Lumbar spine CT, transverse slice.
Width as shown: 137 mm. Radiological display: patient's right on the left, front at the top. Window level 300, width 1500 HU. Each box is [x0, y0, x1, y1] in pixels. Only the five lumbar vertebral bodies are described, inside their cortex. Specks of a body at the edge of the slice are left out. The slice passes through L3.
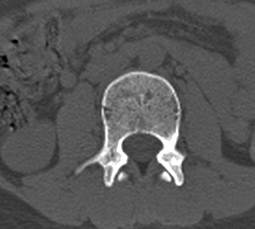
The slice cuts through the L3 vertebral body. Cross-sectional area of the cancellous bone of L3: about 11.3 cm².
The L3 vertebral body is at box [104, 74, 178, 141].